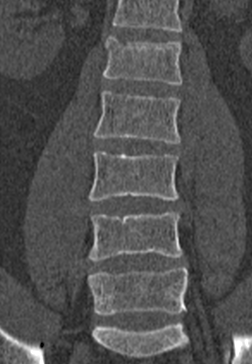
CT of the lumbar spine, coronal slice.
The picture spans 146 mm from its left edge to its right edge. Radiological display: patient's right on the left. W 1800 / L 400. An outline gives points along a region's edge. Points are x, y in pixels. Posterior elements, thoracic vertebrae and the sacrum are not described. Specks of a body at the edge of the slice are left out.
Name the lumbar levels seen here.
L1, L2, L3, L4 and L5.
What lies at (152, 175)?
The L3 vertebral body.
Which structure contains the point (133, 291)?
The L5 vertebral body.
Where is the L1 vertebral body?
Outline 109,39 120,44 177,43 177,71 180,82 176,84 108,77 106,74 111,59.
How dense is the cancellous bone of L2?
Trabecular attenuation at L2 is about 160 HU.